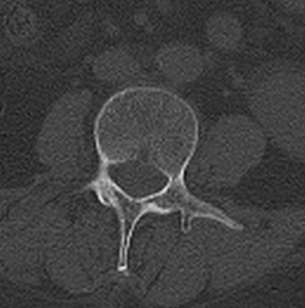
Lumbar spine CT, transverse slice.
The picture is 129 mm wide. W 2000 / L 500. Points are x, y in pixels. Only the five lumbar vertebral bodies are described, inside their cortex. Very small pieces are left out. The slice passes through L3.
Findings: The slice cuts through the L3 vertebral body. The cancellous bone of L3 covers about 10.9 cm² here. The cancellous bone of L3 measures about 110 HU.
Position of the L3 vertebral body: (143, 119).